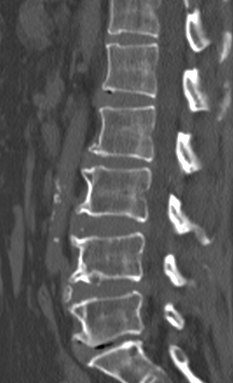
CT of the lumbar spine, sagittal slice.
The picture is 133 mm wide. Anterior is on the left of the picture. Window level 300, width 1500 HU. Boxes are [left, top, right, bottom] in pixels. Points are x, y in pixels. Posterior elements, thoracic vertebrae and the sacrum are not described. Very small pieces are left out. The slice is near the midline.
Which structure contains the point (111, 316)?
The L5 vertebral body.
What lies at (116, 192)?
The L3 vertebral body.
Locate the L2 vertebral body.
Box [92, 108, 152, 159].
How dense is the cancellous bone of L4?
Mean attenuation inside L4: about 120 HU.